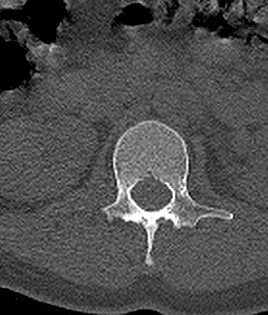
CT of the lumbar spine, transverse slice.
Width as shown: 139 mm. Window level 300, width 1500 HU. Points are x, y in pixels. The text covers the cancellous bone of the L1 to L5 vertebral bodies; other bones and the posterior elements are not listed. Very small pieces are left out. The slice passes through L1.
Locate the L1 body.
(150, 147).
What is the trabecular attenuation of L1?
Mean attenuation inside L1: about 260 HU.